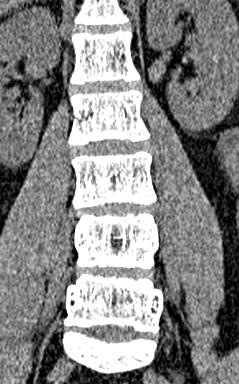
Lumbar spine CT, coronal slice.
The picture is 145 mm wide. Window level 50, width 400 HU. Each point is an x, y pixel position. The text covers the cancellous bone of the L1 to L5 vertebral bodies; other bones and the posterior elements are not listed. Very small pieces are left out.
The L1 body is at (105, 57).
L2 body: (99, 116).
Position of the L3 body: (100, 177).
L4 body: (92, 234).
The L5 body is at (92, 300).
Findings: Lumbar vertebral bodies on this slice: L1, L2, L3, L4 and L5. The cancellous bone measures about 190 HU at L1, 230 HU at L2, 230 HU at L3 and 230 HU at L5.